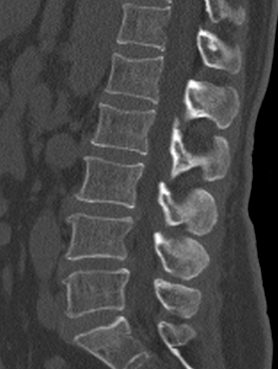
Lumbar spine CT, sagittal slice.
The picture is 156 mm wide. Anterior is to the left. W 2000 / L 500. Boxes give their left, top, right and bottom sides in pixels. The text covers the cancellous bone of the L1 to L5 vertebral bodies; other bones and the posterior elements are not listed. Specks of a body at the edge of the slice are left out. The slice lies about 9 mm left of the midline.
Findings: Lumbar vertebral bodies on this slice: L1, L2, L3, L4 and L5. Trabecular attenuation: 140 HU at L1, 130 HU at L2, 130 HU at L3, 140 HU at L4 and 130 HU at L5.
The L1 body is at box left=108, top=55, right=162, bottom=100.
L2 body: box left=94, top=106, right=153, bottom=153.
Position of the L3 body: box left=79, top=158, right=140, bottom=206.
The L4 body is at box left=69, top=215, right=130, bottom=259.
L5 body: box left=67, top=272, right=128, bottom=316.